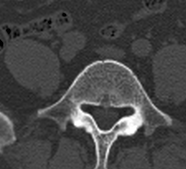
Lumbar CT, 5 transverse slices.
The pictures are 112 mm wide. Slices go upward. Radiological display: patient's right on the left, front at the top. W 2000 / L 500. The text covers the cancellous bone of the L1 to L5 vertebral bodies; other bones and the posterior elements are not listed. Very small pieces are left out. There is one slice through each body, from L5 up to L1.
Image 1, axial: L5, about 200 HU.
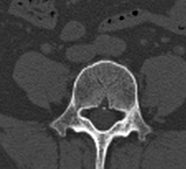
Image 2, axial: L4, about 160 HU.
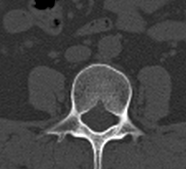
Image 3, axial: L3, about 200 HU.
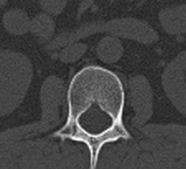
Image 4, axial: L2, about 200 HU.
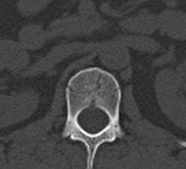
Image 5, axial: L1, about 220 HU.
The cancellous bone measures about 190 HU at L1, 190 HU at L2, 180 HU at L3, 160 HU at L4 and 170 HU at L5.